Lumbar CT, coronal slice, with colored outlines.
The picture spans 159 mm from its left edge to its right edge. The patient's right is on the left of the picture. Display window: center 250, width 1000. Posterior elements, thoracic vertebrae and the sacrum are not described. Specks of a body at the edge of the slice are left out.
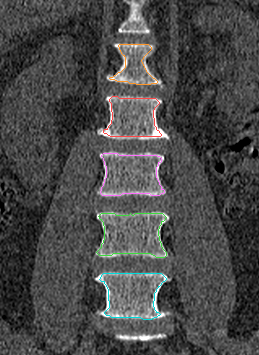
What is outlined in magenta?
The cancellous bone of the L3 vertebral body. Mean attenuation inside L3: about 170 HU.
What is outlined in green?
The L4 vertebral body. Trabecular attenuation at L4 is about 180 HU.
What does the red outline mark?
The L2 vertebral body.
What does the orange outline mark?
The cancellous bone of the L1 vertebral body.
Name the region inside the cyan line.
The cancellous bone of the L5 vertebral body.